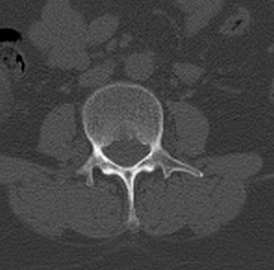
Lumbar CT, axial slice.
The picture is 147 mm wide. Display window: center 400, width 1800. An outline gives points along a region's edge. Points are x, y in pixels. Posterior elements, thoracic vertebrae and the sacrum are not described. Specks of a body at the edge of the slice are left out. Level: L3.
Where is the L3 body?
Outline 116,85 138,87 156,99 161,118 155,144 121,136 97,146 87,133 87,102 95,93.
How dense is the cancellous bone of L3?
Trabecular attenuation at L3 is about 130 HU.